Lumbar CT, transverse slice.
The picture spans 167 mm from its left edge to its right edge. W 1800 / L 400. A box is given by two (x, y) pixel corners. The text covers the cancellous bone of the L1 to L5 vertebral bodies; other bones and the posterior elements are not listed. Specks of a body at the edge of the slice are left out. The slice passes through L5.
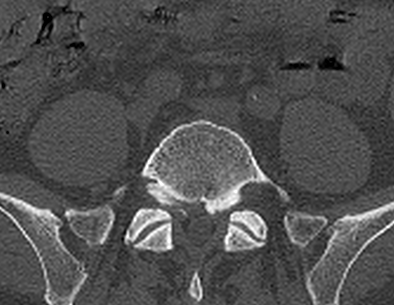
The L5 vertebral body is shown. Here it is about 48 mm across and 35 mm from front to back. Trabecular attenuation at L5 is about 240 HU.
Position of the L5 body: box (145, 122)-(259, 205).